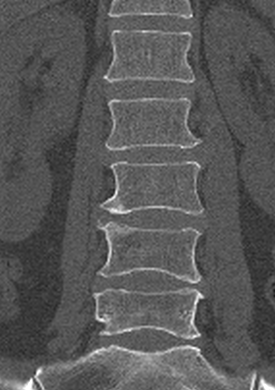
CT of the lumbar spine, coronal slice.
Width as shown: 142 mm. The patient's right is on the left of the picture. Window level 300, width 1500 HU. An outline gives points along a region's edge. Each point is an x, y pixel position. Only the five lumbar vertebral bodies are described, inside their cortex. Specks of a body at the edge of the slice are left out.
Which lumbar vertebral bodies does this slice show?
L1, L2, L3, L4 and L5.
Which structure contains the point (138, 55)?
The L1 vertebral body.
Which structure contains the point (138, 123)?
The L2 vertebral body.
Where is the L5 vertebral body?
Outline (113, 289) (131, 293) (194, 289) (197, 297) (191, 324) (197, 334) (182, 337) (151, 327) (108, 333) (109, 321) (100, 318) (98, 295).
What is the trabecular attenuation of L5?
Mean attenuation inside L5: about 140 HU.